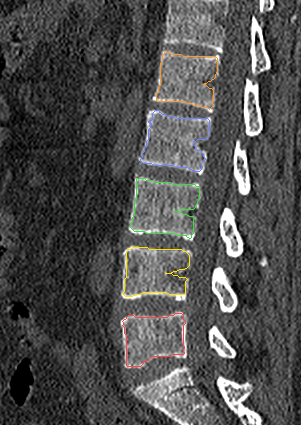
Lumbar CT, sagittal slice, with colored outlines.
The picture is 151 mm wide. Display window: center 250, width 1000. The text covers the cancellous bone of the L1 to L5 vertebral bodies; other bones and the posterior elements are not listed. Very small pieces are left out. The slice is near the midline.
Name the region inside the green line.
The cancellous bone of the body of L3. Mean attenuation inside L3: about 200 HU.
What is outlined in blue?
The cancellous bone of the body of L2. Mean attenuation inside L2: about 210 HU.
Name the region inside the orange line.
The cancellous bone of the body of L1.
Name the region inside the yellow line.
The body of L4.
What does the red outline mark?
The cancellous bone of the body of L5.